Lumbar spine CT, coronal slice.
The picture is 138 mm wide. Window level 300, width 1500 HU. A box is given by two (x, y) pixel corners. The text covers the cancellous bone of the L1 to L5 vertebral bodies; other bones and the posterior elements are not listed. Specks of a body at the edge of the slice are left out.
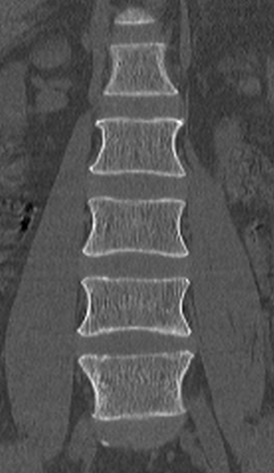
Findings: The slice shows the L1, L2, L3, L4 and L5 vertebral bodies. The cancellous bone measures about 140 HU at L1, 130 HU at L2, 120 HU at L3, 130 HU at L4 and 150 HU at L5.
Position of the body of L1: box (107, 44)-(173, 95).
Position of the body of L2: box (93, 118)-(182, 175).
Body of L3: box (86, 198)-(186, 256).
Position of the body of L4: box (81, 277)-(188, 335).
Body of L5: box (81, 353)-(190, 418).